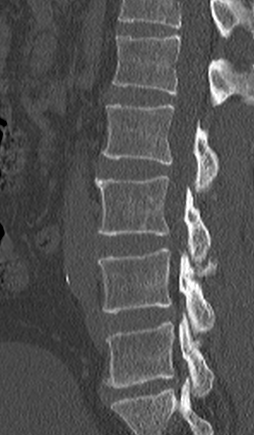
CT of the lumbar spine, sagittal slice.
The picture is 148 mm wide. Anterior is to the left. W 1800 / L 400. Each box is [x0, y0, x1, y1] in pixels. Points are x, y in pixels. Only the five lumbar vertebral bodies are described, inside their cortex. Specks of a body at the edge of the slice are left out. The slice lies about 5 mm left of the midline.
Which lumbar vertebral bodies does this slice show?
L1, L2, L3, L4 and L5.
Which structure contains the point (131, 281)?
The L4 vertebral body.
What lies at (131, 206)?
The L3 vertebral body.
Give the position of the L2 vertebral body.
Box [106, 106, 171, 162].
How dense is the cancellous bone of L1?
The cancellous bone of L1 measures about 160 HU.